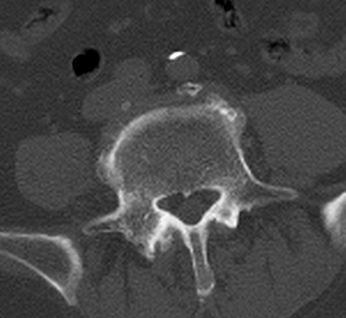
CT of the lumbar spine, axial slice.
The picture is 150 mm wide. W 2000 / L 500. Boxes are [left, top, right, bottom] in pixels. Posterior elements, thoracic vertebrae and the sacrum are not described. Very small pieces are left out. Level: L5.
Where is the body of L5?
Box [104, 108, 248, 203].
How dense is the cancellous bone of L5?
Mean attenuation inside L5: about 140 HU.